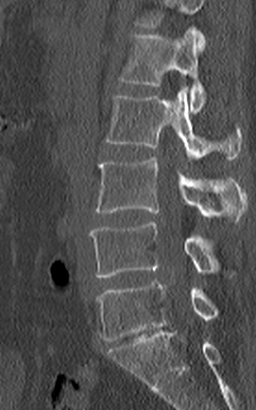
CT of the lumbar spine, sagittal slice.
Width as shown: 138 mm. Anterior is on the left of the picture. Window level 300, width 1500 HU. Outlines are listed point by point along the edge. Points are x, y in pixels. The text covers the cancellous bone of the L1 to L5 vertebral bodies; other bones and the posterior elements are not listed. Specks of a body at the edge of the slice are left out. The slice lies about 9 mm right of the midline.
The L1 body is at outline (142, 59) (146, 59) (148, 63) (154, 67) (157, 74) (157, 79) (159, 81) (157, 84) (132, 83) (123, 80) (123, 76) (131, 68) (131, 66).
L2 body: outline (118, 99) (155, 99) (163, 105) (165, 113) (154, 146) (111, 141).
The L3 body is at outline (108, 162) (127, 165) (154, 162) (153, 191) (157, 210) (122, 207) (100, 214) (105, 178) (103, 165).
L4 body: outline (148, 225) (155, 229) (153, 242) (145, 246) (147, 251) (153, 252) (153, 269) (119, 270) (100, 277) (94, 230) (139, 229).
L5 body: outline (155, 283) (161, 288) (163, 323) (158, 326) (143, 326) (117, 339) (107, 340) (103, 336) (105, 324) (101, 297) (107, 292) (147, 288).
The slice cuts through L1, L2, L3, L4 and L5.